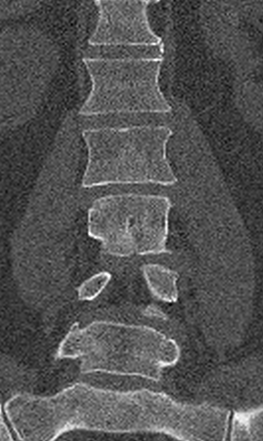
Lumbar CT, coronal slice.
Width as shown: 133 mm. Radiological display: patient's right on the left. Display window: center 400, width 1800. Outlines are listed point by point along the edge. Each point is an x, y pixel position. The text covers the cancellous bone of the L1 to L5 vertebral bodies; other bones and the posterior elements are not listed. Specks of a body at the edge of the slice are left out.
Lumbar vertebral bodies on this slice: L1, L2, L3, L4 and L5.
{"L1 body": "outline (89, 59) (159, 61) (156, 87) (170, 109) (83, 114) (94, 91)", "L2 body": "outline (132, 128) (170, 131) (164, 143) (164, 158) (174, 180) (103, 181) (85, 185) (90, 147) (84, 133) (89, 130) (126, 132)", "L3 body": "outline (125, 195) (166, 200) (166, 234) (160, 250) (138, 250) (138, 223) (132, 217) (120, 223) (115, 245) (92, 234) (90, 216) (96, 202)", "L4 body": "outline (152, 266) (157, 266) (165, 272) (173, 272) (175, 274) (175, 296) (173, 298) (164, 298) (160, 296) (150, 284) (148, 270)", "L5 body": "outline (94, 323) (144, 327) (171, 341) (174, 352) (167, 361) (154, 363) (155, 377) (104, 369) (85, 371) (86, 355) (80, 347) (73, 347) (73, 333)"}